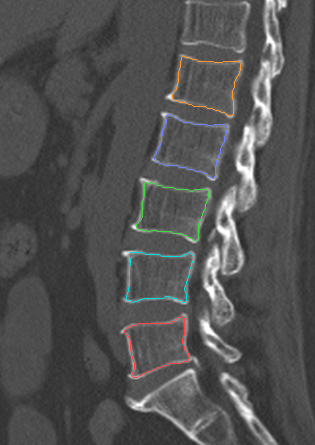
Lumbar spine CT, sagittal slice, with regions outlined in color.
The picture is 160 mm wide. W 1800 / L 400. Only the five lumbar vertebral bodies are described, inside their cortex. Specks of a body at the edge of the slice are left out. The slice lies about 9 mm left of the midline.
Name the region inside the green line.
The body of L3.
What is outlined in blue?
The cancellous bone of the body of L2.
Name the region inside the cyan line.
The body of L4.
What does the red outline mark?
The cancellous bone of the body of L5. Mean attenuation inside L5: about 110 HU.
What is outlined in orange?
The body of L1.